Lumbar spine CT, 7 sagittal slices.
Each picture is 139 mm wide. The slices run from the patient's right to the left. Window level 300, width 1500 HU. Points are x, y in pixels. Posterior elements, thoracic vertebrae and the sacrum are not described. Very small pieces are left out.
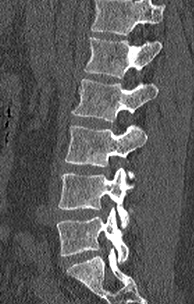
Image 1, 12 mm right of the midline: L1 body at (110, 57); L2 body at (102, 100); L3 body at (89, 146); L4 body at (79, 189); L5 body at (75, 236).
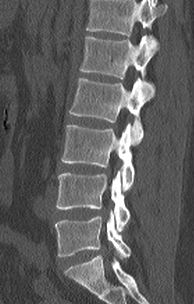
Image 2, 8 mm right of the midline: L1 body at (110, 56); L2 body at (96, 99); L3 body at (84, 145); L4 body at (75, 189); L5 body at (72, 236).
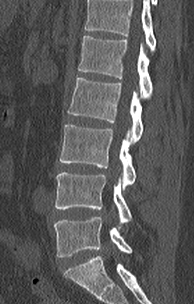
Image 3, 4 mm right of the midline: L1 body at (98, 55); L2 body at (97, 99); L3 body at (82, 145); L4 body at (73, 189); L5 body at (71, 236).
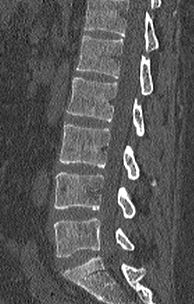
Image 4, near the midline: L1 body at (97, 55); L2 body at (88, 99); L3 body at (78, 142); L4 body at (71, 188); L5 body at (71, 236).
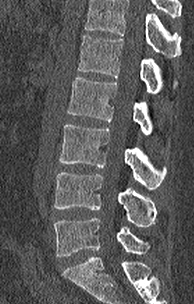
Image 5, 4 mm left of the midline: L1 body at (97, 54); L2 body at (89, 97); L3 body at (80, 143); L4 body at (73, 189); L5 body at (71, 236).
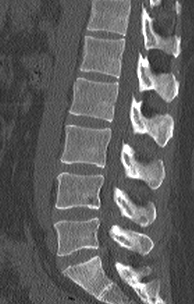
Image 6, 8 mm left of the midline: L1 body at (102, 55); L2 body at (91, 98); L3 body at (84, 145); L4 body at (74, 189); L5 body at (72, 236).
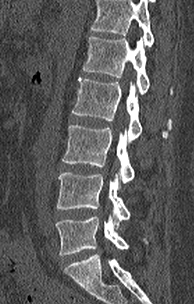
Image 7, 12 mm left of the midline: L1 body at (107, 56); L2 body at (100, 99); L3 body at (86, 145); L4 body at (76, 189); L5 body at (74, 235).
The cancellous bone measures about 230 HU at L1, 220 HU at L2, 220 HU at L3, 220 HU at L4 and 240 HU at L5. Lordosis from the top of L1 to the bottom of L5 measures about 20°. Heights of L4 within the cortex: about 24 mm anterior, 21 mm central, 22 mm posterior. Inside its endplates, L2 is about 27 mm high at the front, 24 mm centrally and 26 mm at the back.